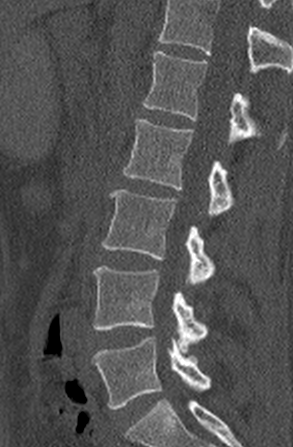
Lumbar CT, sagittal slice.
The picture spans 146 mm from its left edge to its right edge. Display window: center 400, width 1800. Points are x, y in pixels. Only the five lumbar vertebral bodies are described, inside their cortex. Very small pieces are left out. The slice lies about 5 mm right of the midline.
Findings: The slice shows the L1, L2, L3, L4 and L5 vertebral bodies. Trabecular attenuation: 180 HU at L1, 200 HU at L2, 170 HU at L3, 200 HU at L4 and 200 HU at L5. Lordosis from the top of L1 to the bottom of L5 measures about 35°.
Body of L1: (175, 80).
Body of L2: (157, 152).
Body of L3: (139, 223).
Body of L4: (123, 297).
Body of L5: (126, 372).